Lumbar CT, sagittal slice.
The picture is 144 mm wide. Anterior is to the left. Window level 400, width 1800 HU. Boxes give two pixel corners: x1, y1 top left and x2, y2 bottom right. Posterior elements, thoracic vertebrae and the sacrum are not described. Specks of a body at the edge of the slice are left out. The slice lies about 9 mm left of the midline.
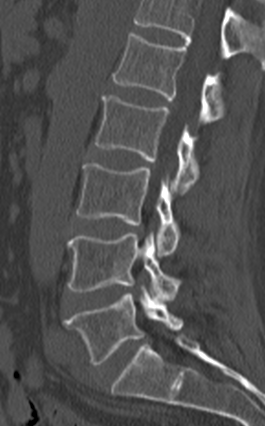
Body of L1: box x1=115 y1=36 x2=183 y2=97.
Position of the body of L2: box x1=97 y1=97 x2=165 y2=158.
The body of L3 is at box x1=79 y1=165 x2=147 y2=223.
Body of L4: box x1=71 y1=236 x2=136 y2=291.
Body of L5: box x1=73 y1=299 x2=140 y2=363.
The slice cuts through L1, L2, L3, L4 and L5. Trabecular attenuation: 140 HU at L1, 110 HU at L2, 100 HU at L3, 100 HU at L4 and 110 HU at L5.